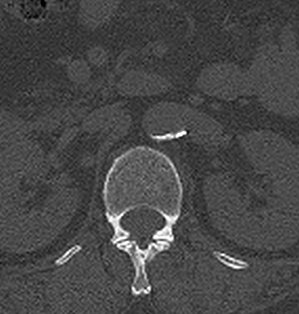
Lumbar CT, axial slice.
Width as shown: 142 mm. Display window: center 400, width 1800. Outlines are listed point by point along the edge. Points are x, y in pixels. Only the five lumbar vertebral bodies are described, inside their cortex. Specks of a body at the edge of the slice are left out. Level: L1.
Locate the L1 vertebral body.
Outline 138,147 163,154 175,168 181,185 175,217 146,204 109,217 108,176 124,155.
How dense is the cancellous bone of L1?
Trabecular attenuation at L1 is about 150 HU.